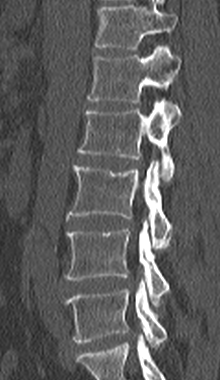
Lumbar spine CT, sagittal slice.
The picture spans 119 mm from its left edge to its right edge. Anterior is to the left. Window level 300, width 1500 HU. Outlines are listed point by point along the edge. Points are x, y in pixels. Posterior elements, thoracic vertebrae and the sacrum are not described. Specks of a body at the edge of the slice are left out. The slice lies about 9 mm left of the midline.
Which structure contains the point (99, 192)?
The L3 vertebral body.
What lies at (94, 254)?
The L4 vertebral body.
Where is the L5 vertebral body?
Outline 119,292 125,293 125,331 110,331 84,342 76,340 79,333 77,312 71,302 85,294.
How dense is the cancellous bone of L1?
Mean attenuation inside L1: about 120 HU.